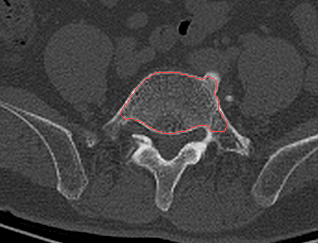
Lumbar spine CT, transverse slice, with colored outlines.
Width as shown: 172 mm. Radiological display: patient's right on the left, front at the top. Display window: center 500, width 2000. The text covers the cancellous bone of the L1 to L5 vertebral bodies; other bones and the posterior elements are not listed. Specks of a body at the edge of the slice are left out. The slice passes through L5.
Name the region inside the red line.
The L5 body.